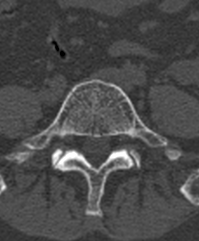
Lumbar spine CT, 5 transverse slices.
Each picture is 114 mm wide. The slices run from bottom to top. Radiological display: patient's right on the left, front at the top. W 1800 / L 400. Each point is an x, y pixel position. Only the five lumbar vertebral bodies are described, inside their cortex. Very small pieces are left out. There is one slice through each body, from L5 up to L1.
Image 1, axial: body of L5 at (95, 107).
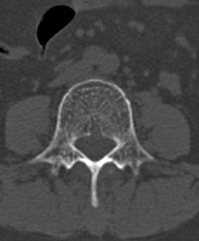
Image 2, axial: body of L4 at (94, 105).
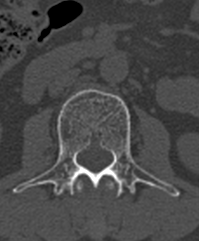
Image 3, axial: body of L3 at (92, 116).
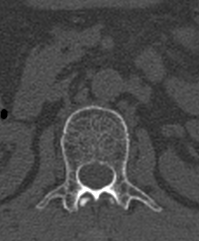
Image 4, axial: body of L2 at (92, 134).
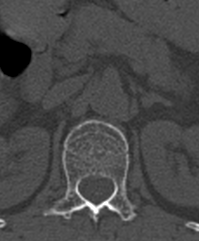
Image 5, axial: body of L1 at (95, 148).
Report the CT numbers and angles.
- Trabecular attenuation: 90 HU at L1, 90 HU at L2, 90 HU at L3, 100 HU at L4 and 120 HU at L5.